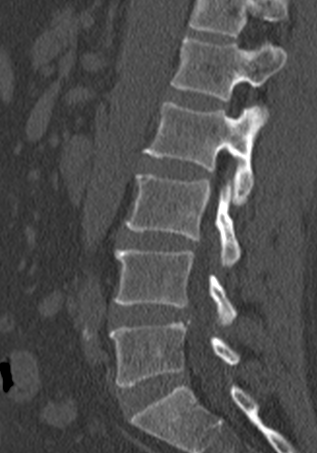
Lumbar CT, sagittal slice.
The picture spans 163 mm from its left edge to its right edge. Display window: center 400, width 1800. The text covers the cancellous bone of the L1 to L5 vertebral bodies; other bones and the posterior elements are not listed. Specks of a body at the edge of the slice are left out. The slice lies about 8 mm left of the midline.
Lumbar vertebral bodies on this slice: L1, L2, L3, L4 and L5. The cancellous bone measures about 150 HU at L1, 160 HU at L2, 150 HU at L3, 130 HU at L4 and 160 HU at L5.